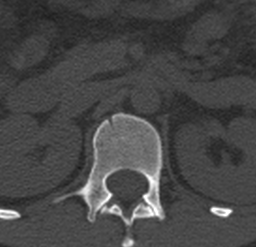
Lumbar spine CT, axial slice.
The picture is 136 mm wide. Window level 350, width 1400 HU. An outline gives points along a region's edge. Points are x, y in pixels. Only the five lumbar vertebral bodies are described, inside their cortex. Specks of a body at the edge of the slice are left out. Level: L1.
- The slice cuts through the L1 vertebral body.
- The cancellous bone of L1 covers about 8.3 cm² here.
- Trabecular attenuation at L1 is about 250 HU.
The L1 vertebral body is at outline 115,117 139,120 156,134 158,166 153,175 129,166 106,175 94,172 97,133.